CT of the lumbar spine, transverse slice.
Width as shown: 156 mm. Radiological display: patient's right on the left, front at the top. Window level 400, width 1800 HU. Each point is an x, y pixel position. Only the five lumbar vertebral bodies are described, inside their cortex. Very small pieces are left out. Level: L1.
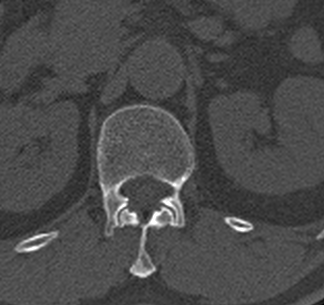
The body of L1 is at (141, 139).
Findings: The L1 vertebral body is shown. The cancellous bone of L1 covers about 12.8 cm² here.